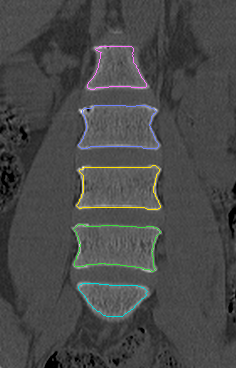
Lumbar CT, coronal slice, with outlines drawn in.
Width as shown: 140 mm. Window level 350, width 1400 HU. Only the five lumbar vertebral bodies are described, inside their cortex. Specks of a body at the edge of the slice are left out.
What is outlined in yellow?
The body of L3. Mean attenuation inside L3: about 150 HU.
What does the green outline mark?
The body of L4.
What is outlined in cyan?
The body of L5. Trabecular attenuation at L5 is about 160 HU.
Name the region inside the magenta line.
The cancellous bone of the body of L1. Mean attenuation inside L1: about 150 HU.
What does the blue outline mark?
The cancellous bone of the body of L2.